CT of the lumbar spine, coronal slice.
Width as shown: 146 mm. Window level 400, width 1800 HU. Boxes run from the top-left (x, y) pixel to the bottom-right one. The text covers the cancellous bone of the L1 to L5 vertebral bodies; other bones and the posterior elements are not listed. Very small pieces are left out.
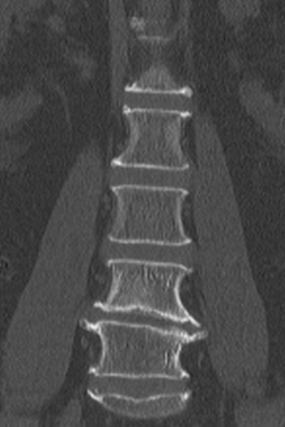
{"body of L1": "box (132, 79) to (175, 93)", "body of L2": "box (120, 110) to (185, 169)", "body of L3": "box (112, 187) to (186, 245)", "body of L4": "box (104, 261) to (185, 319)", "body of L5": "box (95, 322) to (186, 380)"}
The slice shows the L1, L2, L3, L4 and L5 vertebral bodies. The cancellous bone measures about 90 HU at L2, 100 HU at L3, 190 HU at L4 and 110 HU at L5.